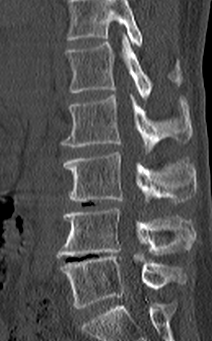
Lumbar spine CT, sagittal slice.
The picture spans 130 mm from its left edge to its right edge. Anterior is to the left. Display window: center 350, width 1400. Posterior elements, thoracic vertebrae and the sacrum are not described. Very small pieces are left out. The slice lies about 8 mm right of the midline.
The slice cuts through L1, L2, L3, L4 and L5. The cancellous bone measures about 120 HU at L1, 130 HU at L2, 100 HU at L3, 90 HU at L4 and 120 HU at L5.